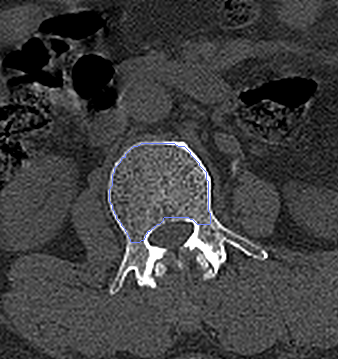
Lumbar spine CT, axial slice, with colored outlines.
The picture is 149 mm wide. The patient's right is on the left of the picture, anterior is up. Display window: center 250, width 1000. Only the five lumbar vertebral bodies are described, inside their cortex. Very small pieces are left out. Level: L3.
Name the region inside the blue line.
The cancellous bone of the L3 vertebral body.